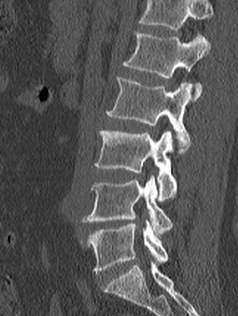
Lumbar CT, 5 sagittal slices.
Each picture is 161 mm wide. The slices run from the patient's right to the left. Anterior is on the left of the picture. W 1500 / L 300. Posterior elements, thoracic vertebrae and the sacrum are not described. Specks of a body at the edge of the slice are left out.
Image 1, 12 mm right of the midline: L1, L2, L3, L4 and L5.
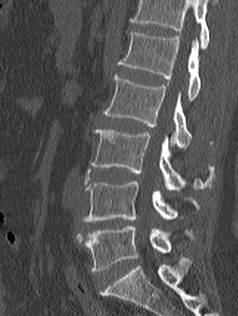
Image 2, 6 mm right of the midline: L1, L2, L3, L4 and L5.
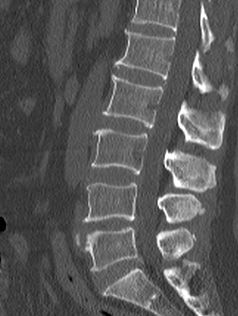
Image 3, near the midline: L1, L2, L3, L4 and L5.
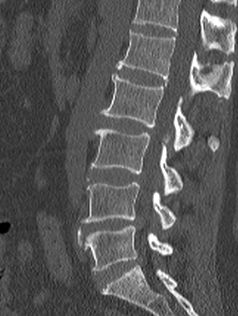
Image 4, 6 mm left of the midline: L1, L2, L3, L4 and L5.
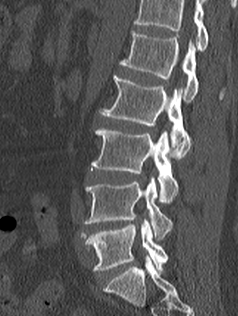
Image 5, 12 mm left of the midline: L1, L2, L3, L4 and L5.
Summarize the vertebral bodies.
Summary: Trabecular attenuation: 170 HU at L1, 160 HU at L2, 150 HU at L3, 150 HU at L4 and 190 HU at L5. The angle between the upper endplate of L1 and the lower endplate of L5 is about 30°. Inside its endplates, L5 is about 25 mm high at the front, 18 mm centrally and 20 mm at the back. Inside its endplates, L1 is about 23 mm high at the front, 21 mm centrally and 26 mm at the back.